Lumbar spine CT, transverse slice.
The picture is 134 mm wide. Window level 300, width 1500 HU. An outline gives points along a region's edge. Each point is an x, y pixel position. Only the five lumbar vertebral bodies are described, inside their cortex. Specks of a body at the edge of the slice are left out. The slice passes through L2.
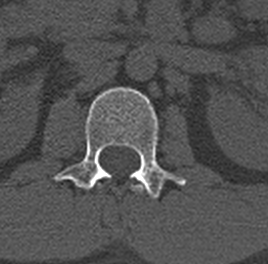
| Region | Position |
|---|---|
| L2 vertebral body | outline (115, 89) (129, 89) (147, 99) (155, 118) (155, 140) (149, 154) (121, 142) (99, 148) (89, 144) (91, 109) |
The slice cuts through the L2 vertebral body. Cross-sectional area of the cancellous bone of L2: about 8.3 cm².